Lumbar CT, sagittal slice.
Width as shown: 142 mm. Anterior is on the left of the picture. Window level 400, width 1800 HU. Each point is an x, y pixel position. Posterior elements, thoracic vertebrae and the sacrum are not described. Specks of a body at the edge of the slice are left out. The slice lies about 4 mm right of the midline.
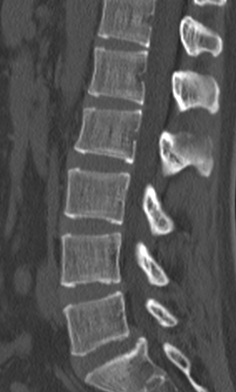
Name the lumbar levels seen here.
L1, L2, L3, L4 and L5.
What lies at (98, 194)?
The L3 body.
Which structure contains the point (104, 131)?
The L2 body.
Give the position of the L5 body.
(90, 323).
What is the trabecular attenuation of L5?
Mean attenuation inside L5: about 210 HU.